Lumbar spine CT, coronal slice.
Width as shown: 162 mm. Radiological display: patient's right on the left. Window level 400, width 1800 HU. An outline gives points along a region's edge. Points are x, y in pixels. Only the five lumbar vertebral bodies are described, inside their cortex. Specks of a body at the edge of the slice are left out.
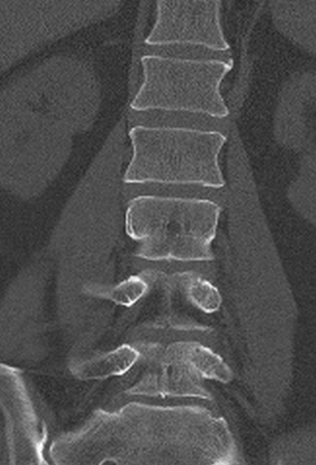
Position of the body of L1: outline (151, 57) (225, 64) (218, 94) (226, 114) (135, 108) (147, 80) (144, 59).
The body of L2 is at outline (136, 128) (219, 134) (223, 142) (216, 154) (216, 166) (221, 184) (127, 180) (136, 155) (132, 135).
The body of L3 is at outline (143, 198) (213, 204) (217, 211) (214, 233) (204, 246) (208, 257) (177, 258) (171, 250) (162, 258) (144, 256) (149, 240) (135, 236) (128, 221) (134, 202), leaving out outline (164, 221) (179, 221) (184, 225) (183, 234) (174, 237) (172, 235) (165, 240) (160, 240) (161, 224).
Body of L4, in 2 parts: outline (134, 283) (143, 285) (144, 289) (139, 294) (129, 294) (128, 287); outline (193, 279) (197, 279) (203, 285) (215, 291) (216, 301) (214, 307) (205, 308) (192, 297) (190, 288).
The body of L5 appears in 2 pieces: outline (179, 375) (186, 375) (204, 394) (150, 395) (135, 391) (151, 382) (166, 382) (176, 379); outline (195, 347) (218, 360) (219, 367) (213, 370) (212, 375) (202, 373) (184, 361) (188, 352).
The slice cuts through L1, L2, L3, L4 and L5. The cancellous bone measures about 120 HU at L1, 130 HU at L2 and 150 HU at L3.